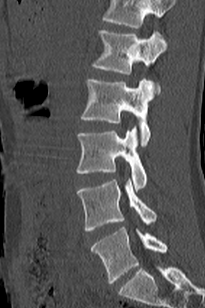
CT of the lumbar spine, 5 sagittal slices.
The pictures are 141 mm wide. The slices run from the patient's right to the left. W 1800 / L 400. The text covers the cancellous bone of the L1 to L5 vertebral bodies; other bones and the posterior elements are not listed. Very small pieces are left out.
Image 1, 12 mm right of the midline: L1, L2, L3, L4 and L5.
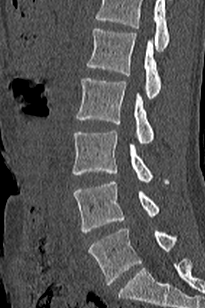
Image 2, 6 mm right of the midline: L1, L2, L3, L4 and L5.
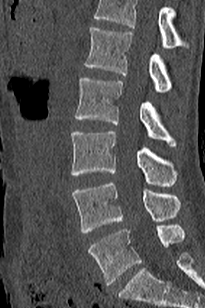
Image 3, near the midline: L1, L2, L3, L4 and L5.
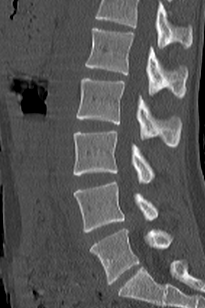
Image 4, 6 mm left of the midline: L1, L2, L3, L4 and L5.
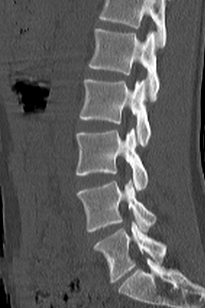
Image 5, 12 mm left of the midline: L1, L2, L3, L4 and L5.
Summary: The cancellous bone measures about 280 HU at L1, 290 HU at L2, 290 HU at L3, 290 HU at L4 and 300 HU at L5. The angle between the upper endplate of L1 and the lower endplate of L5 is about 35°. Inside its endplates, L5 is about 28 mm high at the front, 24 mm centrally and 26 mm at the back. Heights of L4 within the cortex: about 29 mm anterior, 24 mm central, 26 mm posterior.